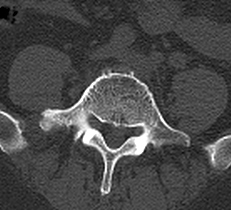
CT of the lumbar spine, 5 axial slices.
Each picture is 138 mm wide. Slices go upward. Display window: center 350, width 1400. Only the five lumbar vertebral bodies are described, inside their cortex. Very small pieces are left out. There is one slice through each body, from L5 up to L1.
Image 1, axial: L5, about 210 HU.
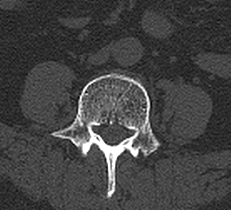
Image 2, axial: L4, about 170 HU.
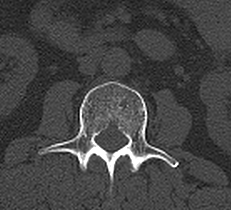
Image 3, axial: L3, about 160 HU.
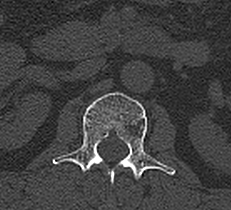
Image 4, axial: L2, about 160 HU.
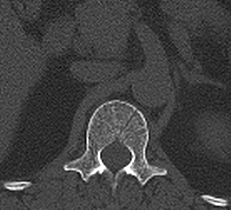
Image 5, axial: L1, about 170 HU.
The cancellous bone measures about 180 HU at L1, 170 HU at L2, 170 HU at L3, 170 HU at L4 and 190 HU at L5.